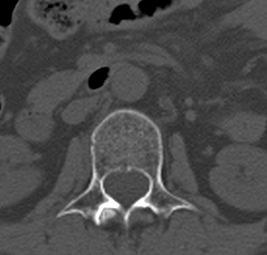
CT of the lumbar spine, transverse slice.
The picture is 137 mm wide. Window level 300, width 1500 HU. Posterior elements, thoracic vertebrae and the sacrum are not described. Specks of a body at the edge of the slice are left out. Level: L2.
The slice cuts through the L2 vertebral body. It measures about 35 mm across and 34 mm from front to back on this slice. Trabecular attenuation at L2 is about 90 HU.